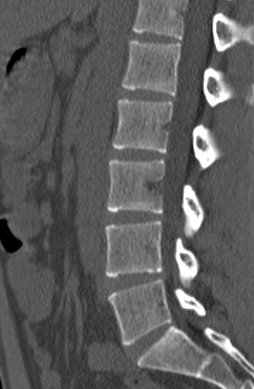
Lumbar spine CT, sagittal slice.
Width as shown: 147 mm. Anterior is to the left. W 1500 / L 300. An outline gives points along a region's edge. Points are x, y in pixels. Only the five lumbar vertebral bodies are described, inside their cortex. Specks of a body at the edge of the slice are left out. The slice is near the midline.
Findings: The slice shows the L1, L2, L3, L4 and L5 vertebral bodies. The cancellous bone measures about 200 HU at L1, 220 HU at L2, 200 HU at L3, 200 HU at L4 and 200 HU at L5.
The L1 body is at outline 132,43 178,47 174,92 124,86 131,66.
L2 body: outline 123,100 171,105 170,122 160,128 167,133 164,149 116,145.
Position of the L3 body: outline 158,162 164,166 161,181 153,188 161,196 159,211 109,206 113,166.
Position of the L4 body: outline 114,225 159,225 156,246 161,266 157,272 107,271 109,231.
L5 body: outline 159,282 170,320 150,327 132,341 125,341 112,296 117,292 142,289.